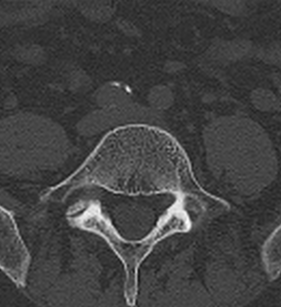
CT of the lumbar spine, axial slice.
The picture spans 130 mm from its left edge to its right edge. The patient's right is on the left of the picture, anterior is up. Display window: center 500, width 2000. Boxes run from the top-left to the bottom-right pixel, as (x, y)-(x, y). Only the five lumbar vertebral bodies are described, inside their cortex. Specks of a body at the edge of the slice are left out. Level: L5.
The L5 vertebral body is shown. Here it is about 54 mm across and 31 mm from front to back. Mean attenuation inside L5: about 140 HU.
L5 body: box (77, 126)-(193, 193).